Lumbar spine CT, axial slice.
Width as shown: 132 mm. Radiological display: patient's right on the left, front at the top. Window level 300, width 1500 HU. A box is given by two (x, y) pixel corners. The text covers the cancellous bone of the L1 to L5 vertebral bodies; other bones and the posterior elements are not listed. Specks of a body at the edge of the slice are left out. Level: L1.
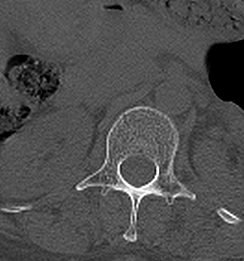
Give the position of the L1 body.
Box (106, 109)-(176, 172).
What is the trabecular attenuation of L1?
Trabecular attenuation at L1 is about 100 HU.